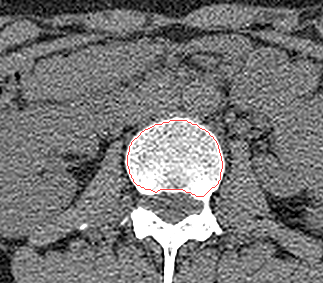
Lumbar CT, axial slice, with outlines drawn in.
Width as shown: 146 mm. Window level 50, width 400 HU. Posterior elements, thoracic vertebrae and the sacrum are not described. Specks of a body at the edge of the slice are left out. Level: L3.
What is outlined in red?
The L3 vertebral body.